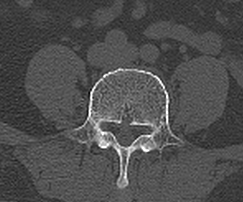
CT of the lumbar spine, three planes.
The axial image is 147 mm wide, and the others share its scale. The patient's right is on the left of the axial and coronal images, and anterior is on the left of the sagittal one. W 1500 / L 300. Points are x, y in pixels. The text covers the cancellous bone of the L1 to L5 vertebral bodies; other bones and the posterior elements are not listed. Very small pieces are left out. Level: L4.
Image 1, axial: body of L4 at (140, 93).
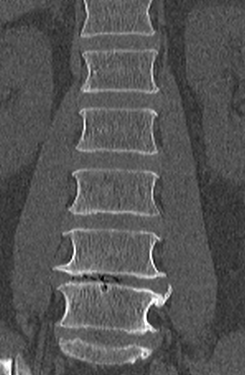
Image 2, coronal: body of L1 at (109, 70); body of L2 at (127, 130); body of L3 at (105, 190); body of L4 at (99, 250); body of L5 at (118, 307).
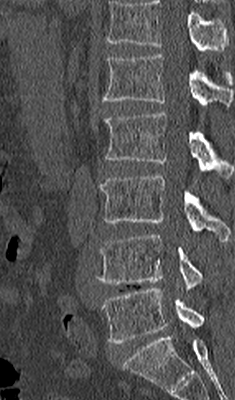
Image 3, sagittal: body of L1 at (132, 78); body of L2 at (132, 137); body of L3 at (138, 199); body of L4 at (125, 258); body of L5 at (132, 316).
- The cancellous bone measures about 110 HU at L1, 100 HU at L2, 100 HU at L3, 110 HU at L4 and 120 HU at L5.
- Lordosis from the top of L1 to the bottom of L5 measures about 15°.
- Inside its endplates, L5 is about 27 mm high at the front, 23 mm centrally and 25 mm at the back.
- Heights of L3 within the cortex: about 26 mm anterior, 24 mm central, 26 mm posterior.